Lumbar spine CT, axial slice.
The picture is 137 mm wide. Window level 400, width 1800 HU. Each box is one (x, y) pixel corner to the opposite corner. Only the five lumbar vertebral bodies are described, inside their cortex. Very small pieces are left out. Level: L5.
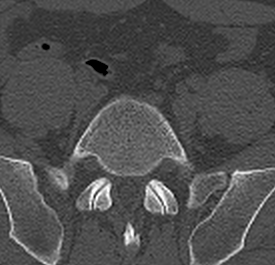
The slice cuts through the L5 vertebral body. The cancellous bone of L5 covers about 12.1 cm² here. The cancellous bone of L5 measures about 180 HU.
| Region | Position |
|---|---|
| L5 vertebral body | box (78, 100) to (181, 174) |